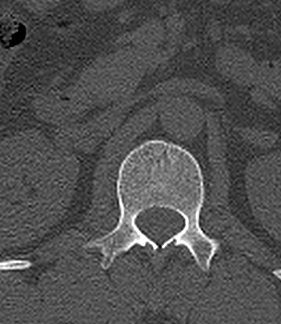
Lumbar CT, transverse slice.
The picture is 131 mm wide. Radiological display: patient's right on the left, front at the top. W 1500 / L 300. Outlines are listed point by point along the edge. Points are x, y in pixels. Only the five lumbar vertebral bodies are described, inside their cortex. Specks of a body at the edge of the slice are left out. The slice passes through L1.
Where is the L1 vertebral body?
Outline 151,142 177,146 192,158 202,182 194,218 159,204 124,217 120,169 135,151.
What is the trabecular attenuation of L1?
The cancellous bone of L1 measures about 240 HU.